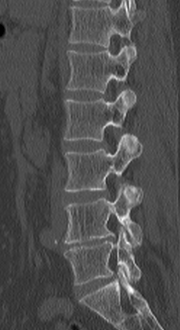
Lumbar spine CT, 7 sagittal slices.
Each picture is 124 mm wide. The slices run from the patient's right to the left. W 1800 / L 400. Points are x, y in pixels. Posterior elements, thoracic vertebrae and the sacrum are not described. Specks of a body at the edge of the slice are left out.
Image 1, 12 mm right of the midline: body of L1 at (91, 71); body of L2 at (87, 120); body of L3 at (87, 170); body of L4 at (87, 219); body of L5 at (89, 262).
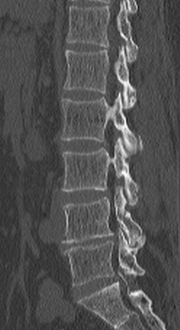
Image 2, 8 mm right of the midline: body of L1 at (86, 69); body of L2 at (83, 120); body of L3 at (89, 170); body of L4 at (84, 220); body of L5 at (88, 262).
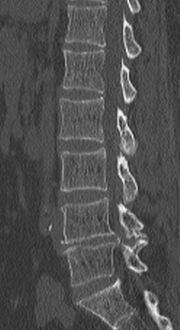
Image 3, 4 mm right of the midline: body of L1 at (83, 69); body of L2 at (80, 119); body of L3 at (87, 170); body of L4 at (81, 219); body of L5 at (87, 262).
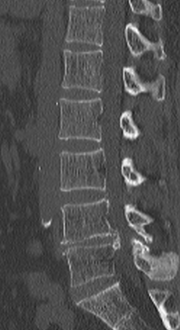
Image 4, near the midline: body of L1 at (81, 68); body of L2 at (77, 118); body of L3 at (77, 170); body of L4 at (80, 219); body of L5 at (87, 262).
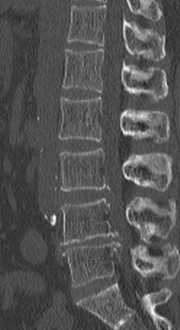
Image 5, 4 mm left of the midline: body of L1 at (83, 68); body of L2 at (79, 116); body of L3 at (79, 170); body of L4 at (80, 219); body of L5 at (87, 262).
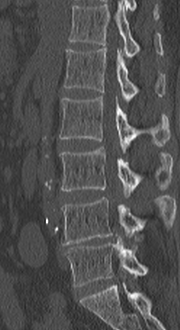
Image 6, 8 mm left of the midline: body of L1 at (85, 69); body of L2 at (81, 117); body of L3 at (84, 170); body of L4 at (81, 219); body of L5 at (88, 262).
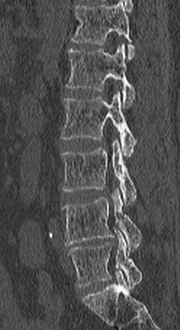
Image 7, 12 mm left of the midline: body of L1 at (90, 68); body of L2 at (85, 117); body of L3 at (82, 170); body of L4 at (84, 220); body of L5 at (91, 260).
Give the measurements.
- The cancellous bone measures about 120 HU at L1, 110 HU at L2, 100 HU at L3, 100 HU at L4 and 110 HU at L5.
- Lordosis from the top of L1 to the bottom of L5 measures about 20°.
- Heights of L3 within the cortex: about 25 mm anterior, 22 mm central, 25 mm posterior.
- Heights of L1 within the cortex: about 26 mm anterior, 23 mm central, 27 mm posterior.